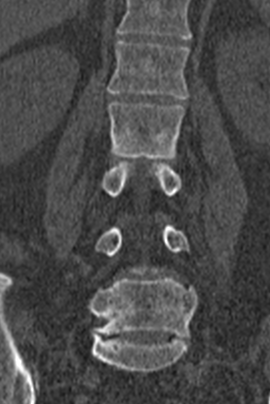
CT of the lumbar spine, coronal slice.
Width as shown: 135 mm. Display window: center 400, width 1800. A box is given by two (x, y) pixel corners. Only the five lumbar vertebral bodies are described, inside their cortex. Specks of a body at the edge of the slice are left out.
Findings: Lumbar vertebral bodies on this slice: L1, L2, L3 and L5. The cancellous bone measures about 150 HU at L1, 190 HU at L2 and 200 HU at L5.
The L1 vertebral body is at box (110, 43)-(187, 97).
Position of the L2 vertebral body: box (111, 103)-(181, 155).
L3 vertebral body, in 2 parts: box (111, 169)-(121, 187); box (163, 171)-(173, 187).
L5 vertebral body: box (109, 281)-(191, 333).